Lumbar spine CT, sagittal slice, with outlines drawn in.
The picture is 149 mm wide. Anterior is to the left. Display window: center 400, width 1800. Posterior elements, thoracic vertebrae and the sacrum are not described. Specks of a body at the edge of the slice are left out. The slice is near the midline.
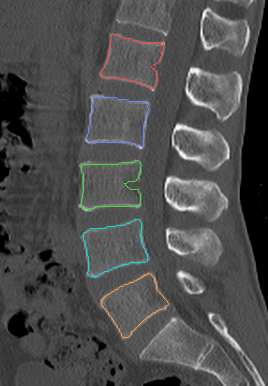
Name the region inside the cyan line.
The L4 body. The cancellous bone of L4 measures about 150 HU.
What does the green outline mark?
The cancellous bone of the L3 body. Trabecular attenuation at L3 is about 150 HU.
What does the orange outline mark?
The L5 body.
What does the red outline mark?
The L1 body. Mean attenuation inside L1: about 150 HU.
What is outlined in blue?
The L2 body.